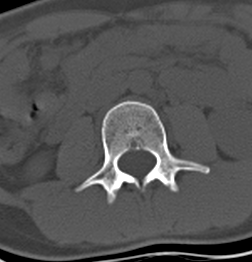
CT of the lumbar spine, three planes.
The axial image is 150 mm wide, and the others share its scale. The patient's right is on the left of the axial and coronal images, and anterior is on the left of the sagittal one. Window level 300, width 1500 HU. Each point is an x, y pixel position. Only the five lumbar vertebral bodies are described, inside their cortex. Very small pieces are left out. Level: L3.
Image 1, axial: L3 body at (129, 125).
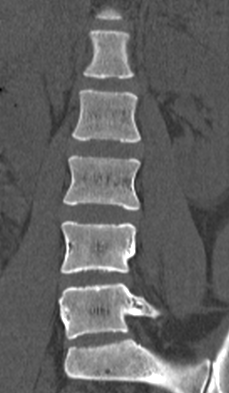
Image 2, coronal: L1 body at (110, 60); L2 body at (102, 117); L3 body at (93, 179); L4 body at (88, 246); L5 body at (101, 309).
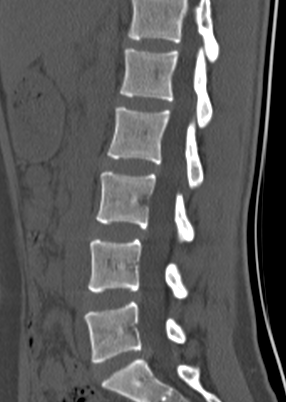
Image 3, sagittal: L1 body at (146, 74); L2 body at (137, 136); L3 body at (122, 195); L4 body at (112, 264); L5 body at (111, 331).
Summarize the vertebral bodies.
Summary: Trabecular attenuation: 280 HU at L1, 280 HU at L2, 290 HU at L3, 300 HU at L4 and 310 HU at L5. Lordosis from the top of L1 to the bottom of L5 measures about 20°. Inside its endplates, L3 is about 27 mm high at the front, 25 mm centrally and 27 mm at the back. Heights of L5 within the cortex: about 29 mm anterior, 22 mm central, 24 mm posterior.